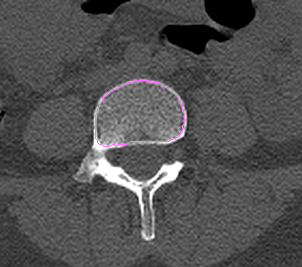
Lumbar spine CT, transverse slice, with regions outlined in color.
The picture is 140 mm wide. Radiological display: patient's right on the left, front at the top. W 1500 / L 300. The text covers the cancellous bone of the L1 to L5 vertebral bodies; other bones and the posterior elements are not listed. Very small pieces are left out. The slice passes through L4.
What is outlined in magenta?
The body of L4. The cancellous bone of L4 measures about 230 HU.